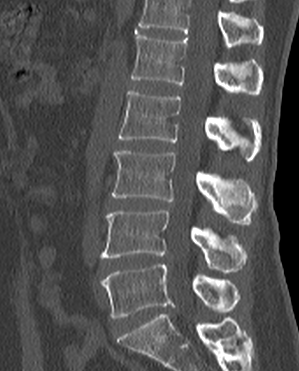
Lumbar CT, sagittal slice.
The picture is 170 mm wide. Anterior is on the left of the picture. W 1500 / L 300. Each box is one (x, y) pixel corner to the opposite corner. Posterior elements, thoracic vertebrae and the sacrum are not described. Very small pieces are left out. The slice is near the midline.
The slice shows the L1, L2, L3, L4 and L5 vertebral bodies. Trabecular attenuation: 160 HU at L1, 160 HU at L2, 130 HU at L3, 140 HU at L4 and 140 HU at L5.
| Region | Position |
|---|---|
| L1 vertebral body | box (133, 36) to (184, 84) |
| L2 vertebral body | box (121, 93) to (179, 142) |
| L3 vertebral body | box (114, 152) to (174, 200) |
| L4 vertebral body | box (107, 212) to (167, 257) |
| L5 vertebral body | box (105, 267) to (168, 318) |